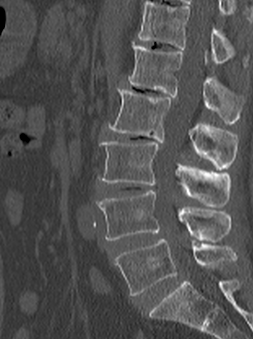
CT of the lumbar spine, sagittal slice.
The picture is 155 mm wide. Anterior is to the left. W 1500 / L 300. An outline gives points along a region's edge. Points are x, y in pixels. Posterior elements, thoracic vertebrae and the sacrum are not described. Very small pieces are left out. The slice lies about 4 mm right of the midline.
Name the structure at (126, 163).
The body of L3.
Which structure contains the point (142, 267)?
The body of L5.
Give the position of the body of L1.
Outline 137,47 151,53 181,54 179,66 173,74 176,80 174,96 159,85 138,83 133,80 138,64.
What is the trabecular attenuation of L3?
Trabecular attenuation at L3 is about 80 HU.
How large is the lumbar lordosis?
The angle between the upper endplate of L1 and the lower endplate of L5 is about 35°.